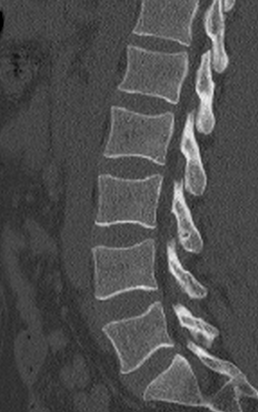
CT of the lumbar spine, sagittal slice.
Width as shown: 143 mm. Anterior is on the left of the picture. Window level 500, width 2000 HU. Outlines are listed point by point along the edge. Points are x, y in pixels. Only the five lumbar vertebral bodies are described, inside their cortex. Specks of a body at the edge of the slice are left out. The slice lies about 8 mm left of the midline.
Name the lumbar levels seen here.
L1, L2, L3, L4 and L5.
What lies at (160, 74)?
The body of L1.
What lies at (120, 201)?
The body of L3.
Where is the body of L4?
Outline (147, 241) (153, 243) (151, 270) (156, 287) (132, 286) (99, 298) (93, 250) (132, 249).
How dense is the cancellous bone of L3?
Trabecular attenuation at L3 is about 210 HU.